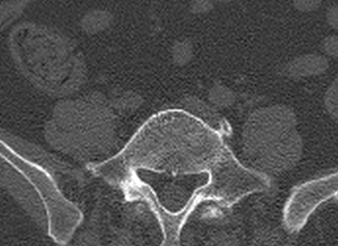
Lumbar spine CT, axial slice.
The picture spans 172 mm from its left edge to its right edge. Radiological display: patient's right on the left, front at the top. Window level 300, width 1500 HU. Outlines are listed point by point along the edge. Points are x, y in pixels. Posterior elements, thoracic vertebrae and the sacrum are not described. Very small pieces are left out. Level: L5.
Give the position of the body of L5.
Outline (169, 110) (182, 110) (213, 131) (223, 131) (222, 139) (238, 170) (222, 176) (208, 171) (170, 173) (124, 162) (120, 155) (142, 128).
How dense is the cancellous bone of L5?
Trabecular attenuation at L5 is about 170 HU.